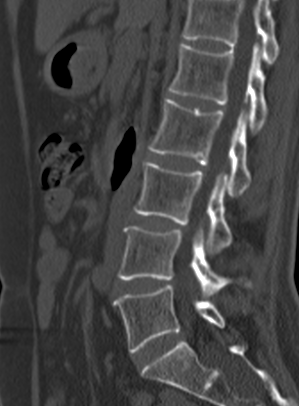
Lumbar spine CT, sagittal slice.
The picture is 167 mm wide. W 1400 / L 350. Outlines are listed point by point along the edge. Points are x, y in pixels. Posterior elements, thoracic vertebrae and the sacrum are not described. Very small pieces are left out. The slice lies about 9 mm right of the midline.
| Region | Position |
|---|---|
| L1 vertebral body | outline 183,49 231,55 223,76 223,101 173,91 181,71 |
| L2 vertebral body | outline 168,103 196,117 219,114 205,159 152,149 165,122 |
| L3 vertebral body | outline 147,166 166,173 200,176 184,221 138,210 144,198 |
| L4 vertebral body | outline 128,228 157,235 178,232 177,246 169,267 171,274 168,277 143,274 121,276 129,247 |
| L5 vertebral body | outline 165,289 171,291 171,312 177,324 176,331 160,332 132,349 129,327 122,308 117,303 121,298 149,296 |
The slice shows the L1, L2, L3, L4 and L5 vertebral bodies. The cancellous bone measures about 60 HU at L1, 50 HU at L2, 50 HU at L3, 70 HU at L4 and 70 HU at L5.